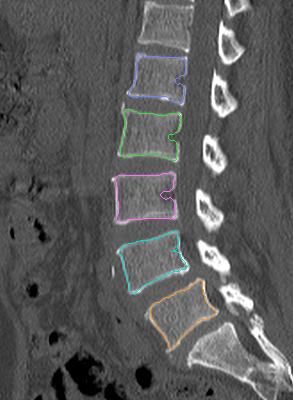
CT of the lumbar spine, sagittal slice, with outlines drawn in.
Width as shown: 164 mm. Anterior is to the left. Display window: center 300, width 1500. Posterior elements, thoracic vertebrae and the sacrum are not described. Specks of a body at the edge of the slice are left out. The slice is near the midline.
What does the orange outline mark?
The cancellous bone of the L5 body. Trabecular attenuation at L5 is about 240 HU.
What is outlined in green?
The L2 body.
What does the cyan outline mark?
The L4 body.
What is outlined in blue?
The L1 body. The cancellous bone of L1 measures about 200 HU.
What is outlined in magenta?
The L3 body. The cancellous bone of L3 measures about 180 HU.